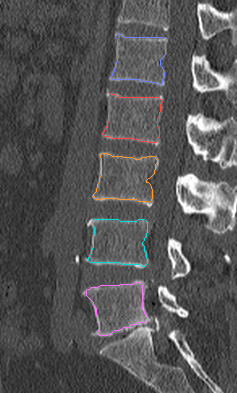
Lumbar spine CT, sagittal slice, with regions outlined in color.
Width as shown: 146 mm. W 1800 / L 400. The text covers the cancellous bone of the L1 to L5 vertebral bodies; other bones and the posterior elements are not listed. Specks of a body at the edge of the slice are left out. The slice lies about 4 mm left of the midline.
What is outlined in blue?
The body of L1.
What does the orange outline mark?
The cancellous bone of the body of L3.
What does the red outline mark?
The cancellous bone of the body of L2. Mean attenuation inside L2: about 170 HU.
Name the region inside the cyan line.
The cancellous bone of the body of L4.
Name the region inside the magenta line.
The body of L5. Trabecular attenuation at L5 is about 180 HU.